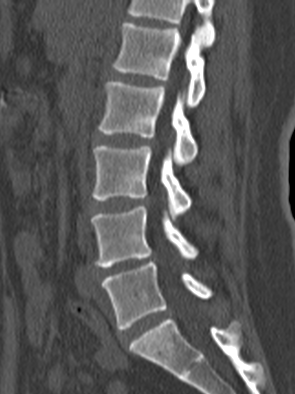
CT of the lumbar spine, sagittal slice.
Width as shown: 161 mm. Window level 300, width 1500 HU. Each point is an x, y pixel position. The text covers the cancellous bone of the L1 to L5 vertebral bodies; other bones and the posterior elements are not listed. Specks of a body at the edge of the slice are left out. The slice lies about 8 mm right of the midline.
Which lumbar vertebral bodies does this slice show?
L1, L2, L3, L4 and L5.
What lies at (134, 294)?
The L5 vertebral body.
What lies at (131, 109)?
The L2 vertebral body.
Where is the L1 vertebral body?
(146, 50).
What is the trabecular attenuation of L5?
Trabecular attenuation at L5 is about 220 HU.